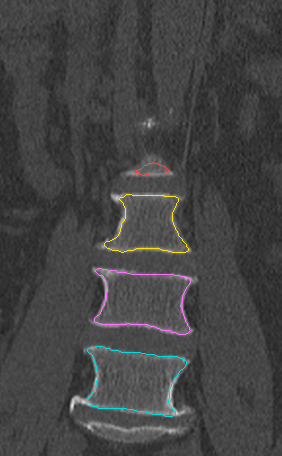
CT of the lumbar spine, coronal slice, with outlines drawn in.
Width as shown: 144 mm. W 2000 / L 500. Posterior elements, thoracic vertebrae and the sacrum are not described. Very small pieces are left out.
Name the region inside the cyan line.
The cancellous bone of the L5 vertebral body.
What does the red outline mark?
The cancellous bone of the L2 vertebral body.
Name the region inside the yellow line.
The cancellous bone of the L3 vertebral body. Mean attenuation inside L3: about 130 HU.
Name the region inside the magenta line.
The L4 vertebral body. The cancellous bone of L4 measures about 130 HU.